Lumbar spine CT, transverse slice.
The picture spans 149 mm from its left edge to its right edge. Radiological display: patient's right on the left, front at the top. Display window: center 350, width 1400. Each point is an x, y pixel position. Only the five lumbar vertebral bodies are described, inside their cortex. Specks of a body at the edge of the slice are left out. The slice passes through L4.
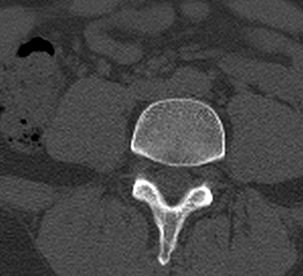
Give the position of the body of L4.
(182, 132).
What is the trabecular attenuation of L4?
The cancellous bone of L4 measures about 220 HU.